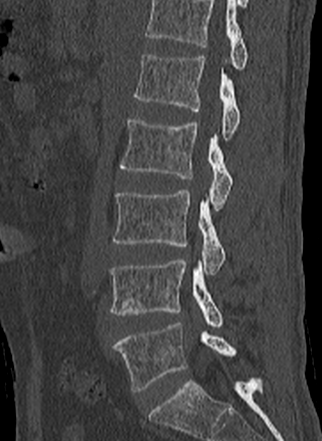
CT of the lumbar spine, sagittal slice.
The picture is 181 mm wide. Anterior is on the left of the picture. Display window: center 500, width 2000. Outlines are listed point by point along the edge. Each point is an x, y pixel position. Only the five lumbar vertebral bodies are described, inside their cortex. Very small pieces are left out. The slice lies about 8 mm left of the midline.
The slice shows the L1, L2, L3, L4 and L5 vertebral bodies. Trabecular attenuation: 160 HU at L1, 160 HU at L2, 130 HU at L3, 170 HU at L4 and 150 HU at L5.
The body of L1 is at outline 145,55 166,60 202,58 195,85 196,108 172,101 146,101 135,97 142,83.
The body of L2 is at outline 130,122 170,129 181,129 193,123 195,134 190,146 190,178 186,179 178,172 122,168 131,147.
The body of L3 is at outline 121,193 148,198 186,193 184,245 160,240 117,243.
The body of L4 is at outline 176,262 183,263 176,292 177,312 167,307 113,312 117,298 113,270.
The body of L5 is at outline 173,326 179,327 184,367 168,369 133,390 133,373 120,343 133,335 160,333.